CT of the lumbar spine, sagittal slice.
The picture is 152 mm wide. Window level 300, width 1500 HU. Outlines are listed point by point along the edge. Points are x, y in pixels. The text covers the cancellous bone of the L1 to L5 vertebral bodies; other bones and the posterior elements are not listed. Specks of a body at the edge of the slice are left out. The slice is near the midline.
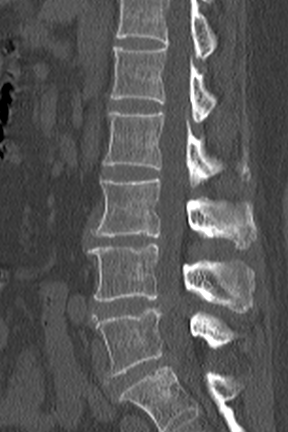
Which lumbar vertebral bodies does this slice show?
L1, L2, L3, L4 and L5.
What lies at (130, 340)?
The L5 vertebral body.
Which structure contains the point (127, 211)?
The L3 vertebral body.
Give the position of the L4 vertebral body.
Outline (151, 246) (156, 249) (155, 263) (146, 273) (153, 278) (153, 297) (118, 295) (104, 301) (96, 298) (102, 284) (98, 249) (121, 247) (137, 251).
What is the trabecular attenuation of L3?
The cancellous bone of L3 measures about 170 HU.